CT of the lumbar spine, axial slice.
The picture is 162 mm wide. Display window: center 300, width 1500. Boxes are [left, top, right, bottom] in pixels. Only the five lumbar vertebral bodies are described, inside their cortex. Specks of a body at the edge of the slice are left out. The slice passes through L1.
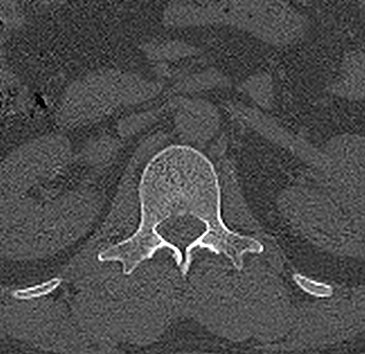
The L1 vertebral body is shown. It measures about 34 mm across and 34 mm from front to back on this slice. Mean attenuation inside L1: about 200 HU.
L1 vertebral body: box [141, 148, 218, 225].